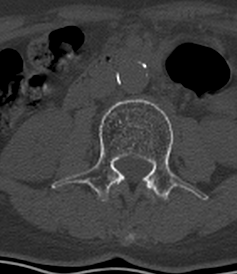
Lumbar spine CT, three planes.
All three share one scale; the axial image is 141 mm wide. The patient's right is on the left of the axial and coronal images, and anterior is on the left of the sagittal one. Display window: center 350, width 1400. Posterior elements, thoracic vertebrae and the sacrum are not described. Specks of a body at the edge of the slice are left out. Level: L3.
Image 1, axial: L3, about 40 HU.
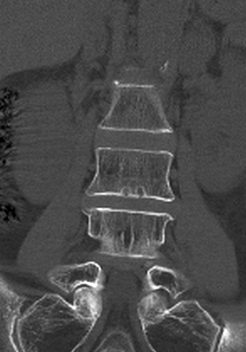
Image 2, coronal: L2, L3, L4 and L5.
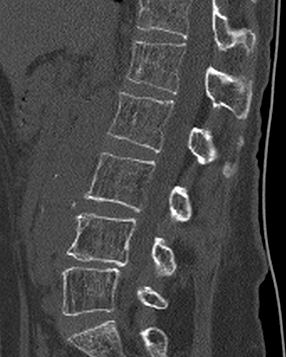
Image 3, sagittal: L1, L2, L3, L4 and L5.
- The cancellous bone measures about 80 HU at L1, 70 HU at L2, 60 HU at L3, 60 HU at L4 and 80 HU at L5.
- Lordosis from the top of L1 to the bottom of L5 measures about 10°.
- Heights of L5 within the cortex: about 28 mm anterior, 23 mm central, 24 mm posterior.
- Heights of L2 within the cortex: about 25 mm anterior, 24 mm central, 28 mm posterior.